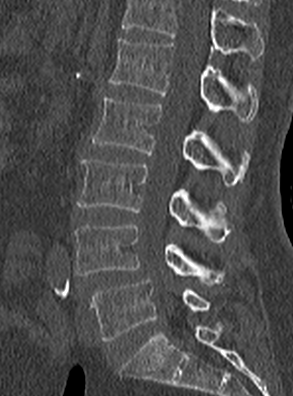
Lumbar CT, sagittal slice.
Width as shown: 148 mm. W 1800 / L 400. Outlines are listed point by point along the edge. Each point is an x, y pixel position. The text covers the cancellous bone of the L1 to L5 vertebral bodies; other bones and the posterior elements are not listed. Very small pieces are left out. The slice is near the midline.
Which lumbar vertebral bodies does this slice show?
L1, L2, L3, L4 and L5.
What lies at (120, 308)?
The L5 vertebral body.
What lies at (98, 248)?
The L4 vertebral body.
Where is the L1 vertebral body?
Outline 120,41 130,45 172,46 170,63 164,68 166,87 162,93 139,85 115,85 112,82 120,61.
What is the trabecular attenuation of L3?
Mean attenuation inside L3: about 120 HU.
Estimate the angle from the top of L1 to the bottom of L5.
The angle between the upper endplate of L1 and the lower endplate of L5 is about 25°.